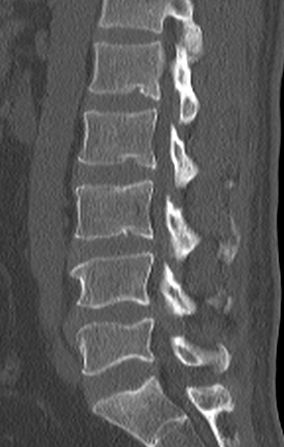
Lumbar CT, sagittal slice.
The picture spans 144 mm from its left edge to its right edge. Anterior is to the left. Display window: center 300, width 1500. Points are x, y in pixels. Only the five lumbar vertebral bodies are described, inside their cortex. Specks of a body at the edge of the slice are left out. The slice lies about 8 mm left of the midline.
- The slice shows the L1, L2, L3, L4 and L5 vertebral bodies.
- Trabecular attenuation: 150 HU at L1, 160 HU at L2, 150 HU at L3, 120 HU at L4 and 150 HU at L5.
Body of L1: (119, 69).
Position of the body of L2: (111, 137).
Body of L3: (104, 210).
Position of the body of L4: (110, 278).
Body of L5: (103, 343).